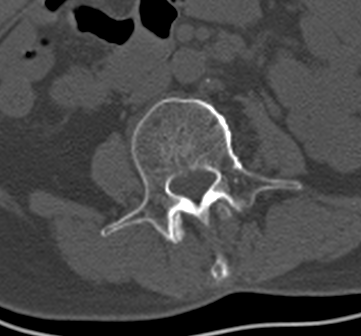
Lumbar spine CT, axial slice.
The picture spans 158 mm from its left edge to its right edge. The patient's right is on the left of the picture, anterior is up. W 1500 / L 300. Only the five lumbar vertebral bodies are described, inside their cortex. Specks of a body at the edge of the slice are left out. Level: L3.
The slice cuts through the L3 vertebral body. Cross-sectional area of the cancellous bone of L3: about 11.2 cm².